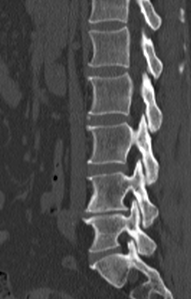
CT of the lumbar spine, 7 sagittal slices.
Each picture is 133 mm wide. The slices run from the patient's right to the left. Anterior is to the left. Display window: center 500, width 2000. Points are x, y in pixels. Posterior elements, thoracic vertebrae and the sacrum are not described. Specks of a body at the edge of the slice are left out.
Image 1, 12 mm right of the midline: body of L1 at (110, 46); body of L2 at (111, 95); body of L3 at (112, 142); body of L4 at (110, 188); body of L5 at (108, 227).
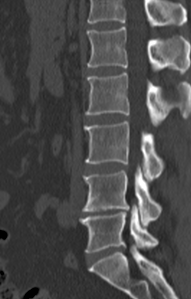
Image 2, 8 mm right of the midline: body of L1 at (106, 44); body of L2 at (107, 94); body of L3 at (108, 142); body of L4 at (106, 190); body of L5 at (105, 231).
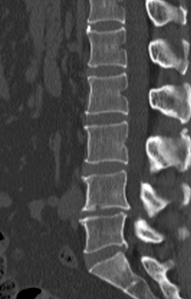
Image 3, 4 mm right of the midline: body of L1 at (105, 51); body of L2 at (104, 97); body of L3 at (105, 143); body of L4 at (106, 190); body of L5 at (102, 231).
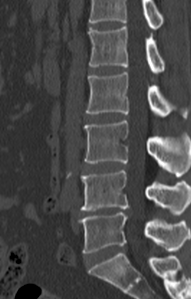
Image 4, near the midline: body of L1 at (109, 49); body of L2 at (107, 92); body of L3 at (103, 139); body of L4 at (101, 189); body of L5 at (100, 231).
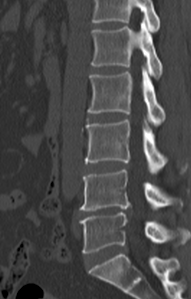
Image 5, 4 mm left of the midline: body of L1 at (112, 46); body of L2 at (111, 93); body of L3 at (107, 141); body of L4 at (101, 189); body of L5 at (100, 231).
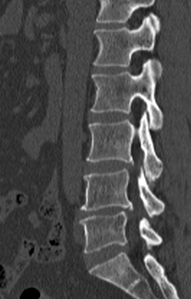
Image 6, 8 mm left of the midline: body of L1 at (117, 44); body of L2 at (115, 92); body of L3 at (109, 141); body of L4 at (106, 189); body of L5 at (102, 230).
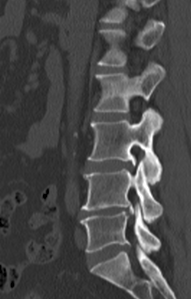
Image 7, 12 mm left of the midline: body of L1 at (116, 61); body of L2 at (116, 102); body of L3 at (113, 141); body of L4 at (105, 188); body of L5 at (102, 230).
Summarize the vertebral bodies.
Summary: The cancellous bone measures about 190 HU at L1, 190 HU at L2, 180 HU at L3, 160 HU at L4 and 170 HU at L5. The angle between the upper endplate of L1 and the lower endplate of L5 is about 10°. Inside its endplates, L5 is about 23 mm high at the front, 19 mm centrally and 21 mm at the back. Heights of L1 within the cortex: about 24 mm anterior, 23 mm central, 25 mm posterior.